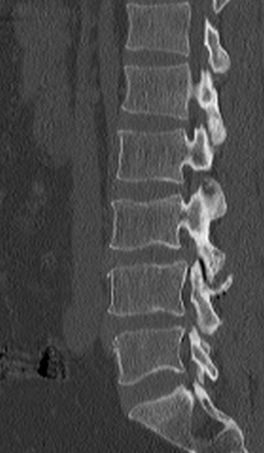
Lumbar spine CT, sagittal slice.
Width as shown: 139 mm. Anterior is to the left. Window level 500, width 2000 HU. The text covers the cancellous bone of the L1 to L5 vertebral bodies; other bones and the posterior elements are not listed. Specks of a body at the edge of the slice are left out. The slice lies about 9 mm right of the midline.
The slice cuts through L1, L2, L3, L4 and L5. The cancellous bone measures about 170 HU at L1, 150 HU at L2, 150 HU at L3, 160 HU at L4 and 160 HU at L5.